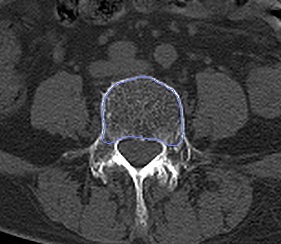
CT of the lumbar spine, axial slice, with regions outlined in color.
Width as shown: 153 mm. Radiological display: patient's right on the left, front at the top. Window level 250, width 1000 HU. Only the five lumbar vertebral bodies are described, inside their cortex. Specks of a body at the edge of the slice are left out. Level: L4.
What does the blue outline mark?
The cancellous bone of the L4 vertebral body. The cancellous bone of L4 measures about 50 HU.